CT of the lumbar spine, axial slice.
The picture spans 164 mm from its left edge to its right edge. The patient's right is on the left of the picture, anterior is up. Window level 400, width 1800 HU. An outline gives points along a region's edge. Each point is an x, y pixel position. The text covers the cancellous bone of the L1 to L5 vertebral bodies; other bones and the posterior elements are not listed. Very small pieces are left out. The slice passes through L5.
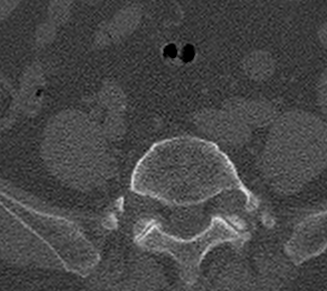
The L5 vertebral body is shown. Here it is about 54 mm across and 34 mm from front to back. The cancellous bone of L5 measures about 60 HU.
{"body of L5": "outline 185,136 215,146 243,186 187,205 133,189 133,174 145,156 161,143"}